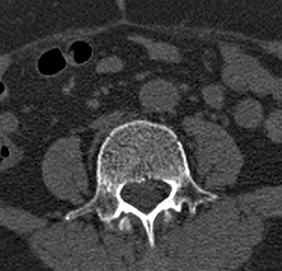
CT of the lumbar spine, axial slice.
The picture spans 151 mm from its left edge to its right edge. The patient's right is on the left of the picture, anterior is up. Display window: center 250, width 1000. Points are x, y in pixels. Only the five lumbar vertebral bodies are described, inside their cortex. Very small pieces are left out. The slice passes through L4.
The slice cuts through the L4 vertebral body. Cross-sectional area of the cancellous bone of L4: about 12.2 cm². The cancellous bone of L4 measures about 150 HU.
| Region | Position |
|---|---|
| L4 vertebral body | (137, 150) |